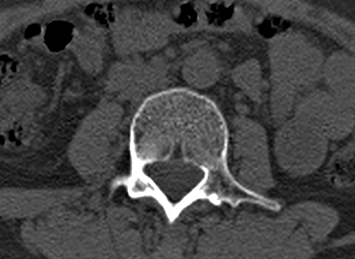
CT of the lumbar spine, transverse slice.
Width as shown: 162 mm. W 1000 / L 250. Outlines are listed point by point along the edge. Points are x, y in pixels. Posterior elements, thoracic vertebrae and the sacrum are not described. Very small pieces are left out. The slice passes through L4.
The L4 vertebral body is shown. Here it is about 42 mm across and 35 mm from front to back.
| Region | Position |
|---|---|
| L4 vertebral body | outline 172,90 187,90 217,108 226,128 220,169 197,165 181,152 167,158 135,157 136,115 149,99 |